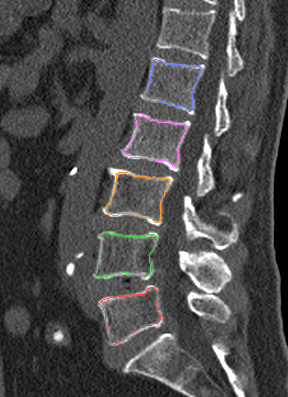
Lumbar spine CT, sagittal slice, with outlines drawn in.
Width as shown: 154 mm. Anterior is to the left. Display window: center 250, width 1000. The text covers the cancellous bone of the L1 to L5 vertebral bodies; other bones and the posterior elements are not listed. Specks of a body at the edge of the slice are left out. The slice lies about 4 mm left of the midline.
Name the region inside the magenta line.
The L2 vertebral body. Trabecular attenuation at L2 is about 130 HU.
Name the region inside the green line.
The L4 vertebral body.
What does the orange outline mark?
The L3 vertebral body.
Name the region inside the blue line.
The cancellous bone of the L1 vertebral body.
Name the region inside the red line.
The cancellous bone of the L5 vertebral body.